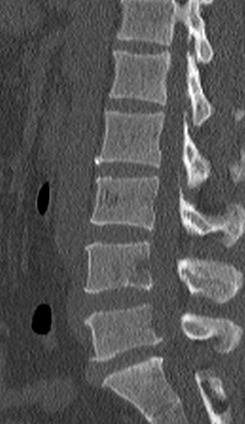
Lumbar spine CT, sagittal slice.
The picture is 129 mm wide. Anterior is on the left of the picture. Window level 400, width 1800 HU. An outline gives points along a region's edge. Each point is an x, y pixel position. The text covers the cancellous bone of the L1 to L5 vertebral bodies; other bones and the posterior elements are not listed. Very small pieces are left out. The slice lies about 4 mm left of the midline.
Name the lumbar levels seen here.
L1, L2, L3, L4 and L5.
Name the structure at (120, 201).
The L3 vertebral body.
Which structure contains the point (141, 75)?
The L1 vertebral body.
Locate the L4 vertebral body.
Outline (136, 242) (148, 246) (148, 261) (133, 265) (137, 271) (147, 271) (149, 286) (111, 286) (89, 292) (91, 255) (87, 247).
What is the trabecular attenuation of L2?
The cancellous bone of L2 measures about 230 HU.
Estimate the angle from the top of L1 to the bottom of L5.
The angle between the upper endplate of L1 and the lower endplate of L5 is about 15°.